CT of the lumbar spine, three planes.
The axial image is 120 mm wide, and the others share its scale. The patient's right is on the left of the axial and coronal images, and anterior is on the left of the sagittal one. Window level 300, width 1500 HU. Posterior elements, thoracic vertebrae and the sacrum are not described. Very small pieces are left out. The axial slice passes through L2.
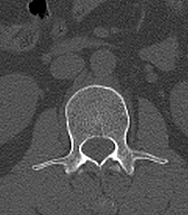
Image 1, axial: L2, about 150 HU.
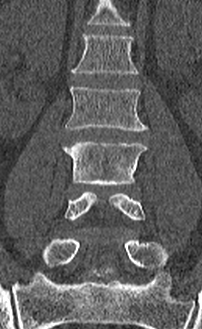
Image 2, coronal: L1, L2, L3 and L4.
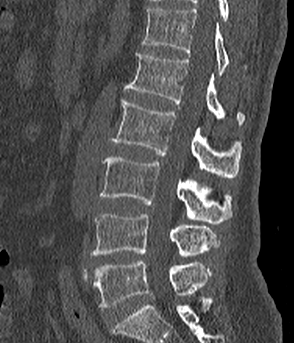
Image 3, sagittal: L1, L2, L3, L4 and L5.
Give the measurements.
Summary: The cancellous bone measures about 170 HU at L1, 160 HU at L2, 150 HU at L3, 150 HU at L4 and 190 HU at L5. Lordosis from the top of L1 to the bottom of L5 measures about 30°. Inside its endplates, L5 is about 25 mm high at the front, 18 mm centrally and 20 mm at the back. Heights of L1 within the cortex: about 23 mm anterior, 21 mm central, 26 mm posterior.